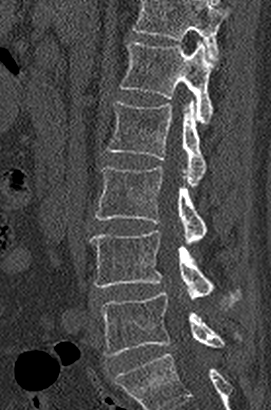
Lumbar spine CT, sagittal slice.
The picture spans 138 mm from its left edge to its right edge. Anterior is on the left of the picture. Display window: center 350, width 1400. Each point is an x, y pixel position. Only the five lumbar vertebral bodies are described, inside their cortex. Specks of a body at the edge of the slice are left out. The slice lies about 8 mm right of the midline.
The slice cuts through L1, L2, L3, L4 and L5. Trabecular attenuation: 100 HU at L1, 100 HU at L2, 110 HU at L3, 110 HU at L4 and 110 HU at L5.
{"L1 vertebral body": "(153, 69)", "L2 vertebral body": "(140, 130)", "L3 vertebral body": "(129, 194)", "L4 vertebral body": "(119, 258)", "L5 vertebral body": "(128, 324)"}